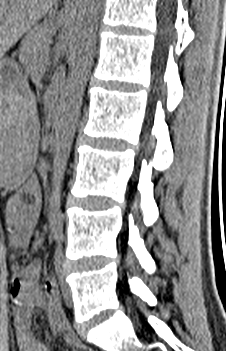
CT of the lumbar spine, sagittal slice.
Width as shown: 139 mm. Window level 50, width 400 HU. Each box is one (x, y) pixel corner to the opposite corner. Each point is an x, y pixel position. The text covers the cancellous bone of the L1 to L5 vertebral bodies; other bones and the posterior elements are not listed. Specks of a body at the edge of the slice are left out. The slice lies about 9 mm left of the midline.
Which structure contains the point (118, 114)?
The body of L2.
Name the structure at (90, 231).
The body of L4.
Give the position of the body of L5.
Box (70, 266) to (116, 320).
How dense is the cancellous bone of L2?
Trabecular attenuation at L2 is about 200 HU.